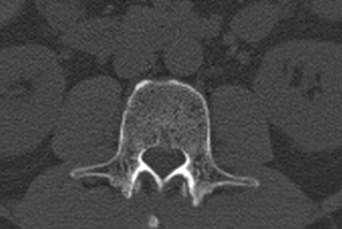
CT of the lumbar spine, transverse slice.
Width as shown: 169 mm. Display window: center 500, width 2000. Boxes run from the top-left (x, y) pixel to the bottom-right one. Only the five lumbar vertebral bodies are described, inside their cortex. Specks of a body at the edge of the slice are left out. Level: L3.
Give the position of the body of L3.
Box (123, 82) to (208, 157).
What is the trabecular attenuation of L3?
The cancellous bone of L3 measures about 160 HU.